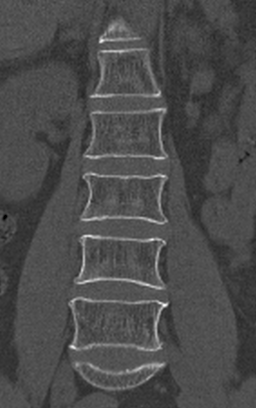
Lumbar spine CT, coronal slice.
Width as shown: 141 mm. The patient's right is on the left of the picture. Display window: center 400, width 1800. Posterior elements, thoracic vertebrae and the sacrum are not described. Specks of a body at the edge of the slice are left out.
- The slice cuts through L1, L2, L3, L4 and L5.
- The cancellous bone measures about 60 HU at L1, 60 HU at L2, 60 HU at L3, 50 HU at L4 and 60 HU at L5.